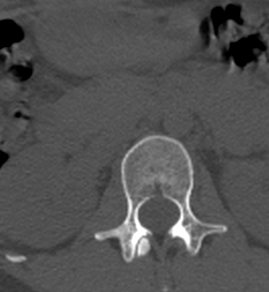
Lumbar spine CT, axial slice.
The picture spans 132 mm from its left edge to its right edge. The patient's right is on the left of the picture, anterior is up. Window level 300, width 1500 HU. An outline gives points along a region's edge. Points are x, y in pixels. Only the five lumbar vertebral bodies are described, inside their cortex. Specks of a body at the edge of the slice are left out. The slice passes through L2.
The L2 body is at outline (150, 138) (166, 138) (185, 151) (192, 186) (183, 204) (167, 195) (152, 195) (138, 206) (130, 201) (123, 162) (130, 150).
The slice cuts through the L2 vertebral body. Here it is about 33 mm across and 33 mm from front to back.